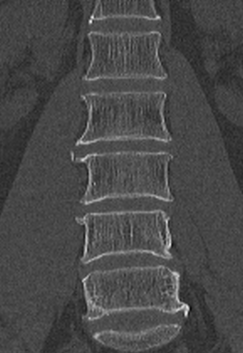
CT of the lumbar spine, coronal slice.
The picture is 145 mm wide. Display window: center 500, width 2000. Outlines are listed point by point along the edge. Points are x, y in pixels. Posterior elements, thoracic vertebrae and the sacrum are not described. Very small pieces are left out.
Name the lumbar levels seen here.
L1, L2, L3, L4 and L5.
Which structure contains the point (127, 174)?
The body of L3.
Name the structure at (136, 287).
The body of L5.
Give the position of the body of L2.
Outline 157,92 164,94 161,116 168,140 103,138 84,143 82,141 89,129 91,113 86,95.
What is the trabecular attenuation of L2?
Mean attenuation inside L2: about 90 HU.